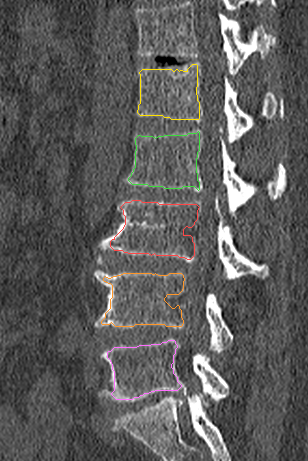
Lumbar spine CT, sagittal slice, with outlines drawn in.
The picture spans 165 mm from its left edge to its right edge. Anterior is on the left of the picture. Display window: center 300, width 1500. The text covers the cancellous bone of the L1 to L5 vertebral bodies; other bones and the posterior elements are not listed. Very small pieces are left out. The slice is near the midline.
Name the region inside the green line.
The L2 vertebral body. Mean attenuation inside L2: about 110 HU.
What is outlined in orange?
The cancellous bone of the L4 vertebral body.
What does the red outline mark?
The cancellous bone of the L3 vertebral body. The cancellous bone of L3 measures about 140 HU.
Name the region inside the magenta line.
The L5 vertebral body. Mean attenuation inside L5: about 120 HU.
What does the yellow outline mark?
The L1 vertebral body. Trabecular attenuation at L1 is about 160 HU.